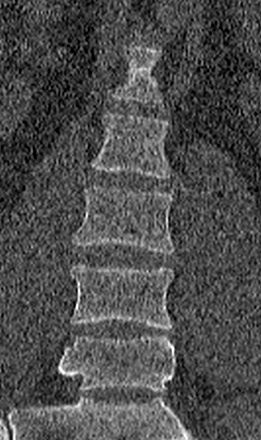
Lumbar CT, coronal slice.
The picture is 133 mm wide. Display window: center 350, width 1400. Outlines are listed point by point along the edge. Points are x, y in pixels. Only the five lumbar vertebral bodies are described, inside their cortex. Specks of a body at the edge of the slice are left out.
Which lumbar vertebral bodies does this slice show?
L1, L2, L3, L4 and L5.
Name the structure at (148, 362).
The L5 vertebral body.
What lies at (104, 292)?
The L4 vertebral body.
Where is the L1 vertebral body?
Outline (141, 74) (148, 76) (147, 81) (149, 86) (155, 89) (155, 92) (160, 99) (159, 100) (155, 102) (142, 102) (140, 100) (128, 100) (115, 94) (118, 94) (129, 88) (135, 88) (137, 86) (137, 80) (142, 77); outline (136, 48) (147, 48) (152, 51) (149, 53) (152, 54) (151, 57) (145, 57) (152, 58) (152, 60) (147, 62) (145, 64) (147, 67) (142, 70) (137, 70) (137, 64) (140, 63) (131, 58) (134, 54) (138, 53) (131, 52).
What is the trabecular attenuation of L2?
Mean attenuation inside L2: about 200 HU.